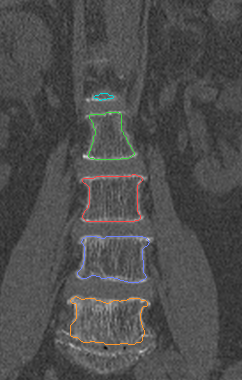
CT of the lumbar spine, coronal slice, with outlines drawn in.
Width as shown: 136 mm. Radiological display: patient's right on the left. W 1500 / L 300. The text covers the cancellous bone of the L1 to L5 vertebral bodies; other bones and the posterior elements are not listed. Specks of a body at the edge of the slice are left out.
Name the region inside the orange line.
The cancellous bone of the L5 vertebral body. The cancellous bone of L5 measures about 110 HU.
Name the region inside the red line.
The cancellous bone of the L3 vertebral body.
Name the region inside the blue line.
The cancellous bone of the L4 vertebral body. The cancellous bone of L4 measures about 50 HU.
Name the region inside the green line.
The cancellous bone of the L2 vertebral body.
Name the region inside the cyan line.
The L1 vertebral body.